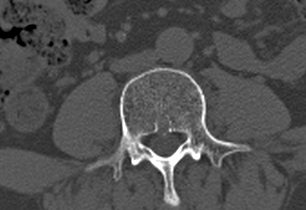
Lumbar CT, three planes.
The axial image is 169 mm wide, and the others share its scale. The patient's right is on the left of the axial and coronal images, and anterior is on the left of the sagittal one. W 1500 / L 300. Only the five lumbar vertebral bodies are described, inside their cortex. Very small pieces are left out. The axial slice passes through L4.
Image 1, axial: L4, about 90 HU.
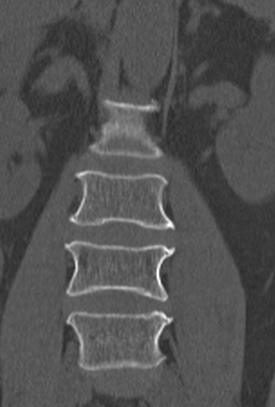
Image 2, coronal: L2, L3, L4 and L5.
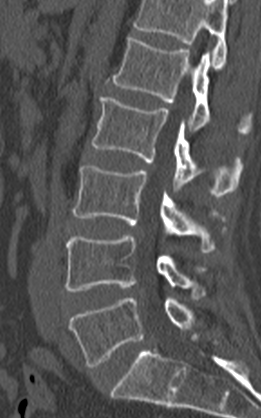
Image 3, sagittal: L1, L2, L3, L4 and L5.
The cancellous bone measures about 110 HU at L1, 100 HU at L2, 100 HU at L3, 90 HU at L4 and 100 HU at L5. The angle between the upper endplate of L1 and the lower endplate of L5 is about 45°. Inside its endplates, L4 is about 29 mm high at the front, 22 mm centrally and 25 mm at the back. Heights of L2 within the cortex: about 28 mm anterior, 23 mm central, 26 mm posterior.